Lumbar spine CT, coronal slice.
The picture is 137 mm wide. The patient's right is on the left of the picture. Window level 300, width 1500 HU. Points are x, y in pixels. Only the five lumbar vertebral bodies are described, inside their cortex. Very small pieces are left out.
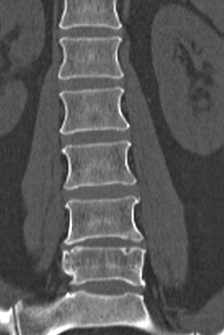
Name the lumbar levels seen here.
L1, L2, L3, L4 and L5.
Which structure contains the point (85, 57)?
The L1 vertebral body.
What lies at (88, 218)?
The L4 vertebral body.
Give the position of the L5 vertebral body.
(88, 264).
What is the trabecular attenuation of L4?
Trabecular attenuation at L4 is about 180 HU.